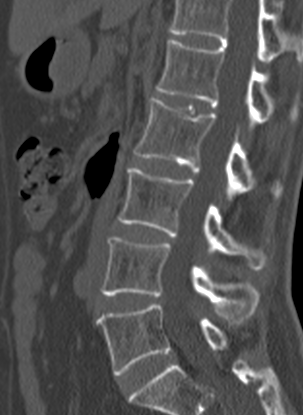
Lumbar spine CT, sagittal slice.
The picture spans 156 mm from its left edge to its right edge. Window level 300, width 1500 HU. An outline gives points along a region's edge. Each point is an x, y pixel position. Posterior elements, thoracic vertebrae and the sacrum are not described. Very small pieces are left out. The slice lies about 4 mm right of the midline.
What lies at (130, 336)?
The L5 vertebral body.
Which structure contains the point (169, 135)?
The L2 vertebral body.
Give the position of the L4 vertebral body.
Outline 110,240 132,246 168,247 159,269 158,293 129,288 118,288 112,293 104,290 112,260.
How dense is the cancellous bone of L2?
The cancellous bone of L2 measures about 70 HU.
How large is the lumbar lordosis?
The angle between the upper endplate of L1 and the lower endplate of L5 is about 30°.